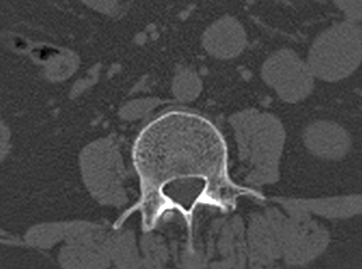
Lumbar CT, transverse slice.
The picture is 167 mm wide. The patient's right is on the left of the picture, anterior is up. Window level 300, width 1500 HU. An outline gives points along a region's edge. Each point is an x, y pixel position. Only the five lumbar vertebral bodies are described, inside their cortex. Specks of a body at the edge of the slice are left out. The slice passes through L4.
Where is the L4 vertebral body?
Outline 171,114 200,118 216,130 225,145 222,179 180,174 157,188 144,185 136,167 137,142 145,129.
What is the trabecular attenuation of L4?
Trabecular attenuation at L4 is about 110 HU.